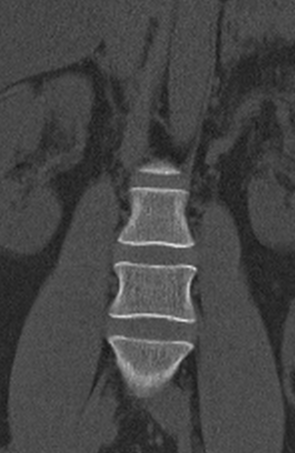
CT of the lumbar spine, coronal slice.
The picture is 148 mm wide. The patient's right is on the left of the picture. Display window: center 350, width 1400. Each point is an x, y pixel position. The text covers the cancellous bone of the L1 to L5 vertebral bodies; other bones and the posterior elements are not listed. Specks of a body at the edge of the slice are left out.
Lumbar vertebral bodies on this slice: L2, L3, L4 and L5.
Body of L2: (156, 169).
Position of the body of L3: (157, 218).
Position of the body of L4: (144, 291).
Body of L5: (146, 360).